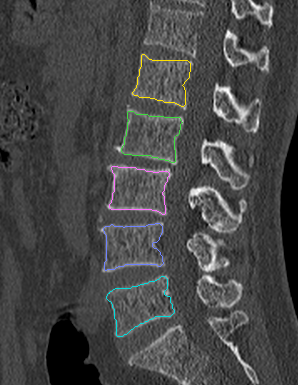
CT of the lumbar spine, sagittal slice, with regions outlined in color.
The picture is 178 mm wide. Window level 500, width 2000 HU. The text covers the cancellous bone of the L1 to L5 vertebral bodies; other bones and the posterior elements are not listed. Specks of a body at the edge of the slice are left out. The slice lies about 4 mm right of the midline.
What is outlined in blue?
The L4 vertebral body. Trabecular attenuation at L4 is about 180 HU.
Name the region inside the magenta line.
The L3 vertebral body. The cancellous bone of L3 measures about 190 HU.
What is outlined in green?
The L2 vertebral body. Mean attenuation inside L2: about 170 HU.
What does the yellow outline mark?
The cancellous bone of the L1 vertebral body.
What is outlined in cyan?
The L5 vertebral body.